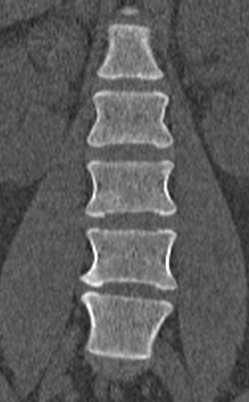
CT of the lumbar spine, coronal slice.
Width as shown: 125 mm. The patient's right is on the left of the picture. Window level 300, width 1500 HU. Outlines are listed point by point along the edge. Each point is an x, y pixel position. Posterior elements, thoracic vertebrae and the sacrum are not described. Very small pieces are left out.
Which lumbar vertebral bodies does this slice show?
L1, L2, L3, L4 and L5.
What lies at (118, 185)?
The body of L3.
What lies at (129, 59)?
The body of L1.
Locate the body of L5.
Outline 85,296 105,296 133,302 167,302 170,312 163,315 151,335 147,353 139,357 103,354 91,347 95,336 95,315 92,303.
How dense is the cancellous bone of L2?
Mean attenuation inside L2: about 240 HU.